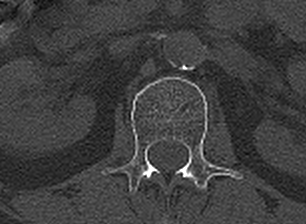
CT of the lumbar spine, transverse slice.
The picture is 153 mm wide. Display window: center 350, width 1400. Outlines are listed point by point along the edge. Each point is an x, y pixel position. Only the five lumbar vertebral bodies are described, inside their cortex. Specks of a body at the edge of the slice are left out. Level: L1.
The body of L1 is at outline 163,79 181,79 195,86 205,101 205,132 198,153 173,136 139,149 135,102.
- The slice cuts through the L1 vertebral body.
- Here it is about 36 mm across and 37 mm from front to back.
- Trabecular attenuation at L1 is about 70 HU.